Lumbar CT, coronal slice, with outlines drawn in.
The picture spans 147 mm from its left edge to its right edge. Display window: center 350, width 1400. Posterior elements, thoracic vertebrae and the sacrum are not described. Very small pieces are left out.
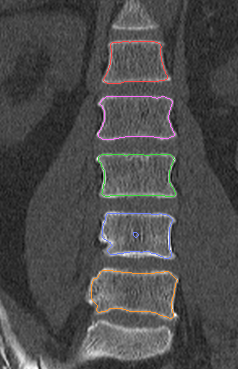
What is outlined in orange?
The L5 body.
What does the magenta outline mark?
The L2 body.
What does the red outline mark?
The L1 body.
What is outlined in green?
The cancellous bone of the L3 body.
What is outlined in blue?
The cancellous bone of the L4 body.